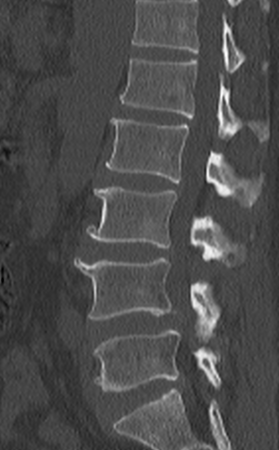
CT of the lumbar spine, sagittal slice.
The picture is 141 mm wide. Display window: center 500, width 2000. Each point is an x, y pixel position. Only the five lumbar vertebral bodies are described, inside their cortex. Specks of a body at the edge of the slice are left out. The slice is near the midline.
Findings: The slice shows the L1, L2, L3, L4 and L5 vertebral bodies. The cancellous bone measures about 190 HU at L1, 170 HU at L2, 170 HU at L3, 150 HU at L4 and 160 HU at L5. The angle between the upper endplate of L1 and the lower endplate of L5 is about 15°.
Position of the L1 vertebral body: (153, 85).
The L2 vertebral body is at (138, 148).
L3 vertebral body: (129, 216).
L4 vertebral body: (118, 288).
Position of the L5 vertebral body: (129, 360).